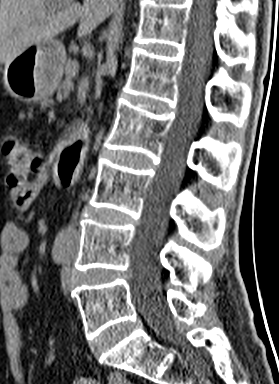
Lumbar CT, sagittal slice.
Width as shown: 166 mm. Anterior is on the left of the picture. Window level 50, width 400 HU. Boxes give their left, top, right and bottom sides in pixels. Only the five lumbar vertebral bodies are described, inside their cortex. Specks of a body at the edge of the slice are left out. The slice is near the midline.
The slice shows the L1, L2, L3, L4 and L5 vertebral bodies. Lordosis from the top of L1 to the bottom of L5 measures about 30°. Inside its endplates, L3 is about 25 mm high at the front, 22 mm centrally and 25 mm at the back.
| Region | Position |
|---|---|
| body of L1 | box left=127, top=52, right=179, bottom=101 |
| body of L2 | box left=107, top=105, right=169, bottom=157 |
| body of L3 | box left=94, top=161, right=151, bottom=213 |
| body of L4 | box left=77, top=220, right=131, bottom=267 |
| body of L5 | box left=74, top=282, right=133, bottom=336 |